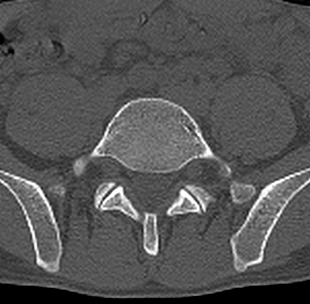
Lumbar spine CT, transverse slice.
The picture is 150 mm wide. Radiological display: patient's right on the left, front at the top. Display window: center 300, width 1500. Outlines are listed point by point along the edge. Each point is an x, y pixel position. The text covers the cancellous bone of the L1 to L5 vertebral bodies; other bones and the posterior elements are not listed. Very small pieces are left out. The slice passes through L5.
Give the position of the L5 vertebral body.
Outline 143,100 161,100 185,111 206,151 174,171 136,171 111,154 99,154 115,117 127,105.
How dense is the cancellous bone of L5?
Trabecular attenuation at L5 is about 220 HU.